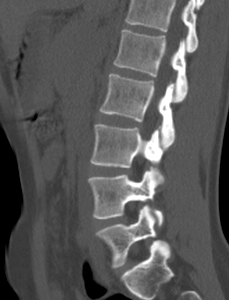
CT of the lumbar spine, 5 sagittal slices.
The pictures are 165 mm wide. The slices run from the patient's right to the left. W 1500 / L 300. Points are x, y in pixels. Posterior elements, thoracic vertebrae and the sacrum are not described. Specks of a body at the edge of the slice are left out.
Image 1, 12 mm right of the midline: L1 body at (138, 52); L2 body at (128, 98); L3 body at (115, 146); L4 body at (111, 192); L5 body at (119, 236).
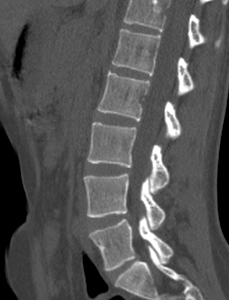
Image 2, 6 mm right of the midline: L1 body at (137, 51); L2 body at (122, 95); L3 body at (110, 143); L4 body at (107, 194); L5 body at (115, 242).
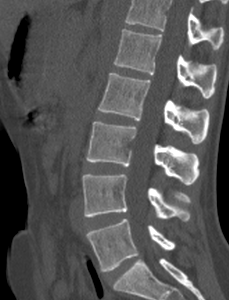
Image 3, near the midline: L1 body at (136, 50); L2 body at (124, 95); L3 body at (109, 142); L4 body at (103, 193); L5 body at (113, 244).
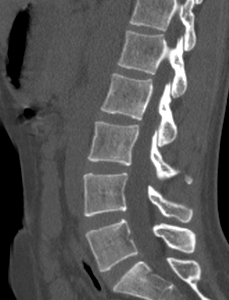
Image 4, 6 mm left of the midline: L1 body at (142, 52); L2 body at (126, 95); L3 body at (111, 142); L4 body at (103, 192); L5 body at (110, 245).
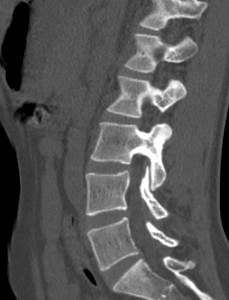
Image 5, 12 mm left of the midline: L1 body at (142, 64); L2 body at (134, 88); L3 body at (116, 142); L4 body at (106, 192); L5 body at (110, 243).
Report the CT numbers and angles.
- Trabecular attenuation: 200 HU at L1, 210 HU at L2, 220 HU at L3, 220 HU at L4 and 220 HU at L5.
- Lordosis from the top of L1 to the bottom of L5 measures about 40°.
- Inside its endplates, L1 is about 24 mm high at the front, 23 mm centrally and 26 mm at the back.
- Inside its endplates, L3 is about 27 mm high at the front, 25 mm centrally and 27 mm at the back.